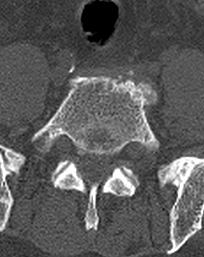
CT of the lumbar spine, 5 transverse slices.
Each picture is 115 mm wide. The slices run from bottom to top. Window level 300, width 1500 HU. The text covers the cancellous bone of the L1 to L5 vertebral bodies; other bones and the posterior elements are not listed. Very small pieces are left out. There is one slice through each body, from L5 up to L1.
Image 1, axial: L5, about 170 HU.
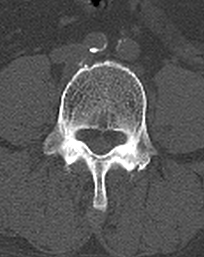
Image 2, axial: L4, about 160 HU.
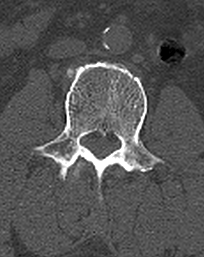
Image 3, axial: L3, about 180 HU.
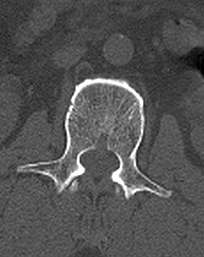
Image 4, axial: L2, about 170 HU.
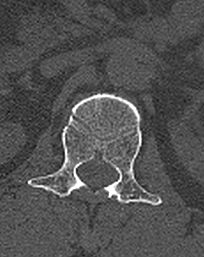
Image 5, axial: L1, about 160 HU.
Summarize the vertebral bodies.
The cancellous bone measures about 140 HU at L1, 170 HU at L2, 160 HU at L3, 150 HU at L4 and 170 HU at L5.